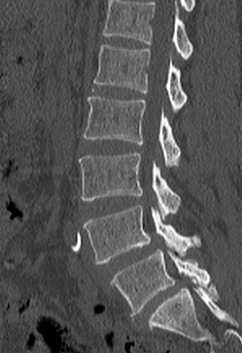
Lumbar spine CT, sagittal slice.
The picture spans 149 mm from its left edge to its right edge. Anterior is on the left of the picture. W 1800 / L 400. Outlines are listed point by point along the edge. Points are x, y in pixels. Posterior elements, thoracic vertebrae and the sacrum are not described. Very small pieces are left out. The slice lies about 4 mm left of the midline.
Position of the body of L1: outline (104, 47) (148, 52) (147, 64) (139, 69) (139, 72) (146, 76) (144, 91) (125, 84) (95, 83) (100, 72) (100, 55).
The body of L2 is at outline (91, 97) (118, 102) (141, 100) (144, 106) (139, 119) (140, 143) (124, 138) (88, 138).
Body of L3: outline (127, 155) (137, 155) (139, 158) (135, 174) (140, 195) (95, 196) (86, 199) (82, 160) (85, 157).
The body of L4 is at outline (134, 207) (141, 208) (139, 223) (147, 242) (126, 248) (98, 263) (87, 223) (108, 215) (122, 214).
Body of L5: outline (156, 253) (161, 255) (165, 274) (173, 284) (160, 287) (134, 313) (130, 301) (115, 284) (116, 277) (125, 269) (148, 261).
Findings: Lumbar vertebral bodies on this slice: L1, L2, L3, L4 and L5. Trabecular attenuation: 200 HU at L1, 180 HU at L2, 200 HU at L3, 210 HU at L4 and 230 HU at L5. Lordosis from the top of L1 to the bottom of L5 measures about 40°. Inside its endplates, L2 is about 26 mm high at the front, 22 mm centrally and 26 mm at the back.